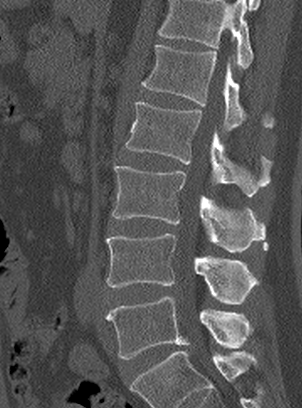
Lumbar spine CT, sagittal slice.
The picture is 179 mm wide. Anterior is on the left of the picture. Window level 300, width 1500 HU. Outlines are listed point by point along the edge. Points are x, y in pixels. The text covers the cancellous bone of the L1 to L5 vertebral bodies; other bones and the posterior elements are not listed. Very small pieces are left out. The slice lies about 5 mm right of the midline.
L1 body: outline 157,47 214,55 203,104 193,97 153,91 145,86 158,65.
L2 body: outline 139,102 165,111 198,111 197,126 188,139 188,161 156,151 127,148 138,120.
Position of the L3 body: outline 118,168 160,175 182,173 183,182 172,198 177,222 148,215 115,217 121,192.
Position of the L4 body: outline 169,235 173,237 173,249 168,257 171,283 139,281 122,286 109,284 113,260 111,239 160,239.
Position of the L5 body: outline 165,299 172,301 177,340 148,345 128,358 122,357 121,339 112,313 119,308 146,306.
- The slice cuts through L1, L2, L3, L4 and L5.
- Trabecular attenuation: 120 HU at L1, 130 HU at L2, 120 HU at L3, 120 HU at L4 and 110 HU at L5.
- The angle between the upper endplate of L1 and the lower endplate of L5 is about 30°.